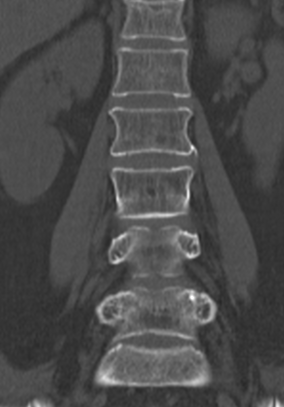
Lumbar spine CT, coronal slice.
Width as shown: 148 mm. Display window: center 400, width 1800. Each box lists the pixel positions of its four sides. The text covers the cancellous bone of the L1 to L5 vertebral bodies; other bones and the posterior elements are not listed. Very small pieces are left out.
The slice cuts through L1, L2, L3, L4 and L5. The cancellous bone measures about 120 HU at L1, 90 HU at L2, 120 HU at L3 and 120 HU at L5.
The L1 vertebral body is at box left=114, top=51, right=187, bottom=95.
L2 vertebral body: box left=112, top=109, right=191, bottom=154.
Position of the L3 vertebral body: box left=114, top=169, right=190, bottom=216.
The L4 vertebral body appears in 2 pieces: box left=115, top=233, right=136, bottom=258; box left=177, top=233, right=194, bottom=253.
The L5 vertebral body is at box left=109, top=292, right=201, bottom=335.